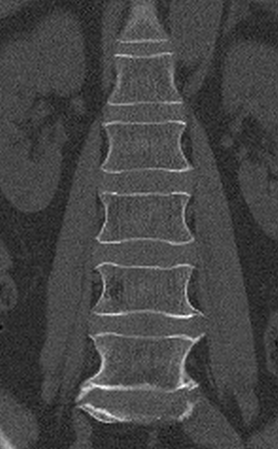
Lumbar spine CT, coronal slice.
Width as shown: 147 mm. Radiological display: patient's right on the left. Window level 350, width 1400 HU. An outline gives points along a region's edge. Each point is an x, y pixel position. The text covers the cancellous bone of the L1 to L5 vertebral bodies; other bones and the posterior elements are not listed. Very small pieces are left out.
The slice shows the L1, L2, L3, L4 and L5 vertebral bodies. The cancellous bone measures about 70 HU at L1, 80 HU at L2, 80 HU at L3, 70 HU at L4 and 80 HU at L5.
{"body of L1": "outline 165,54 170,56 171,82 180,102 154,105 110,103 120,81 118,56 146,58", "body of L2": "outline 172,122 183,125 179,149 187,166 185,170 108,172 104,169 113,148 108,124", "body of L3": "outline 105,193 186,194 183,221 192,239 181,244 166,240 100,241 107,221", "body of L4": "outline 105,264 121,268 192,268 185,284 185,297 196,313 173,315 155,310 95,313 106,288 100,269", "body of L5": "outline 104,334 192,339 182,362 182,386 164,391 147,383 89,385 104,367 104,356 93,338"}